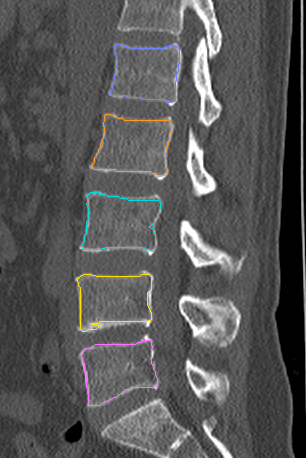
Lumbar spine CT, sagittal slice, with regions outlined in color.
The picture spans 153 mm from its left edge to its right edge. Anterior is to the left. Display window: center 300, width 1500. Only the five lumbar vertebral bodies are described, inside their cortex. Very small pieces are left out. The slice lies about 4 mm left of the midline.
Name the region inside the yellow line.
The cancellous bone of the L4 vertebral body. Mean attenuation inside L4: about 160 HU.
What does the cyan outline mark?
The L3 vertebral body.
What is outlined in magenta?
The cancellous bone of the L5 vertebral body.
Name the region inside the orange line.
The L2 vertebral body.
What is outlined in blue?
The L1 vertebral body.